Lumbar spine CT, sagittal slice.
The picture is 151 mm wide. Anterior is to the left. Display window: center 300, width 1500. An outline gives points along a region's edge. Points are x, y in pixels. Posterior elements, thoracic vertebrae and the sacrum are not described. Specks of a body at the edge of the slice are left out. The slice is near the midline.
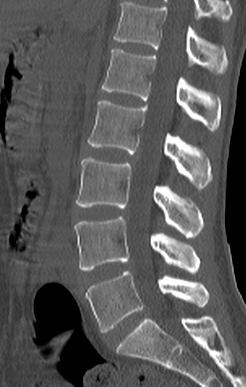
Position of the body of L1: outline 114,50 126,55 154,58 153,69 148,77 148,93 145,96 111,91 104,87 109,77.
Body of L2: outline 101,102 107,102 113,107 143,111 141,126 133,130 136,135 136,146 133,151 125,146 94,146 91,143.
Position of the body of L3: outline 86,159 99,164 124,165 130,168 125,204 78,203 84,177 83,162.
Body of L4: outline 121,220 127,257 95,263 91,268 81,268 81,247 76,226.
The body of L5 is at outline 127,275 132,279 132,287 141,308 131,310 110,328 103,330 87,293 97,284 111,282.
The slice cuts through L1, L2, L3, L4 and L5. The cancellous bone measures about 190 HU at L1, 190 HU at L2, 190 HU at L3, 200 HU at L4 and 200 HU at L5.